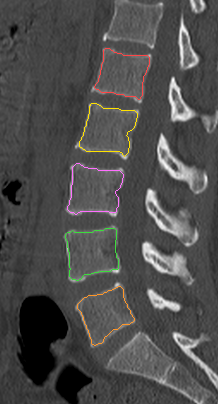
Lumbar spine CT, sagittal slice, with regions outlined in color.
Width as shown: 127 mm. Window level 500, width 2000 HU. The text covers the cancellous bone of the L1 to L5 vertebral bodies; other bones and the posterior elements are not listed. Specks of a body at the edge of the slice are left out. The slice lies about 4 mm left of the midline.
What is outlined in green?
The cancellous bone of the L4 vertebral body.
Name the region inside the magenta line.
The L3 vertebral body.
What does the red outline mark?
The L1 vertebral body. Mean attenuation inside L1: about 210 HU.
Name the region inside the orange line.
The L5 vertebral body. Mean attenuation inside L5: about 210 HU.
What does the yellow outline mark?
The cancellous bone of the L2 vertebral body.